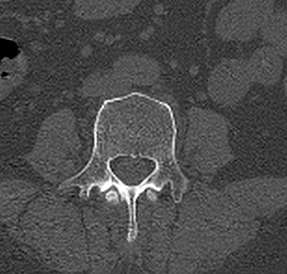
CT of the lumbar spine, transverse slice.
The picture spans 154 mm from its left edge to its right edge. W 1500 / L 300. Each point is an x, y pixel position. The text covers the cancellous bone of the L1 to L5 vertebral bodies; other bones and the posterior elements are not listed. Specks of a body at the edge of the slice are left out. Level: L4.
Findings: The slice cuts through the L4 vertebral body. It measures about 42 mm across and 38 mm from front to back on this slice. Mean attenuation inside L4: about 90 HU.
The L4 vertebral body is at (136, 125).